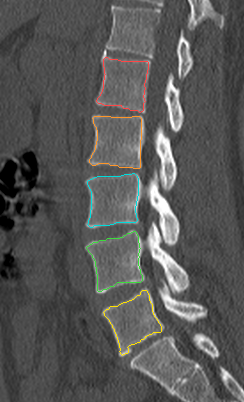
CT of the lumbar spine, sagittal slice, with outlines drawn in.
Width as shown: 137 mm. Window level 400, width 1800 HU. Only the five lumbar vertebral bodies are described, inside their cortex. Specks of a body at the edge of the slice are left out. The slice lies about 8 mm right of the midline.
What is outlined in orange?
The cancellous bone of the L2 vertebral body. Trabecular attenuation at L2 is about 260 HU.
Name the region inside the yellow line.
The L5 vertebral body. Mean attenuation inside L5: about 220 HU.
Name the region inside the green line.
The cancellous bone of the L4 vertebral body. The cancellous bone of L4 measures about 240 HU.
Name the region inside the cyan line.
The cancellous bone of the L3 vertebral body. Mean attenuation inside L3: about 230 HU.
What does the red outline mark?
The L1 vertebral body.